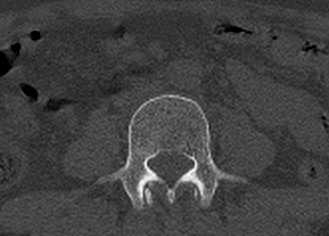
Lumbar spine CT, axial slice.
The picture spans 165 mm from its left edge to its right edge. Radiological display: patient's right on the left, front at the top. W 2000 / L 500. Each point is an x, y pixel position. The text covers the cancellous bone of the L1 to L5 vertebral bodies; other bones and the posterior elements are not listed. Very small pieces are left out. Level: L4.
The slice cuts through the L4 vertebral body. Here it is about 39 mm across and 33 mm from front to back. Mean attenuation inside L4: about 170 HU.
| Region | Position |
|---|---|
| L4 vertebral body | (165, 123) |